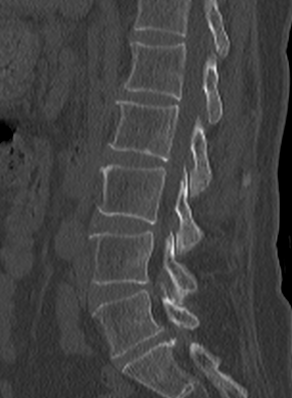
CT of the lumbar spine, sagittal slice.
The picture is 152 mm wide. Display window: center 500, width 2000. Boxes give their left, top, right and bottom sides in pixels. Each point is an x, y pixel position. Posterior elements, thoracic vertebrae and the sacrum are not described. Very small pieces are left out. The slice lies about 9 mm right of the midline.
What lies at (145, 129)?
The body of L2.
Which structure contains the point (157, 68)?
The body of L1.
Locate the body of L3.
Box left=101, top=166, right=163, bottom=221.
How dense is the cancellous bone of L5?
The cancellous bone of L5 measures about 80 HU.